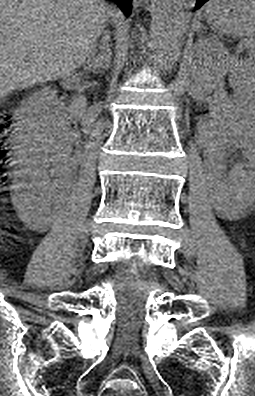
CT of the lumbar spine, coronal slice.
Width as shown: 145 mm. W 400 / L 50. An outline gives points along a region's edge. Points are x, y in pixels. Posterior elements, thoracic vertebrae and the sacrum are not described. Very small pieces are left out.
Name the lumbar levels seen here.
L1, L2, L3 and L4.
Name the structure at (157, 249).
The L4 vertebral body.
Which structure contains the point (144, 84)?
The L1 vertebral body.
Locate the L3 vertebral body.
Outline 103,172 182,179 176,203 181,224 139,221 130,215 98,221 105,197.
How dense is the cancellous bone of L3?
Mean attenuation inside L3: about 60 HU.